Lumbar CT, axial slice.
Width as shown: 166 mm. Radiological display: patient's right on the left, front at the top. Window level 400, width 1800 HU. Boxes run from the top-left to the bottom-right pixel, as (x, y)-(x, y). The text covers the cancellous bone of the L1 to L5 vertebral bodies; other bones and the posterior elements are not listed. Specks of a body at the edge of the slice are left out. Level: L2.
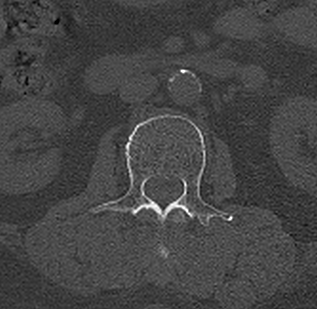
The L2 vertebral body is shown. It measures about 39 mm across and 37 mm from front to back on this slice. The cancellous bone of L2 measures about 60 HU.
Position of the body of L2: box (129, 118)-(203, 188).